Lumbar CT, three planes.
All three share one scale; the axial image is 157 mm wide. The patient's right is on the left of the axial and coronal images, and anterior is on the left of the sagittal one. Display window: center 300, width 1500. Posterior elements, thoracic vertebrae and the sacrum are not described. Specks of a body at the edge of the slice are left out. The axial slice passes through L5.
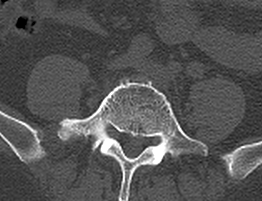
Image 1, axial: L5, about 210 HU.
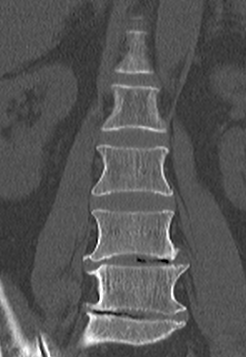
Image 2, coronal: L1, L2, L3, L4 and L5.
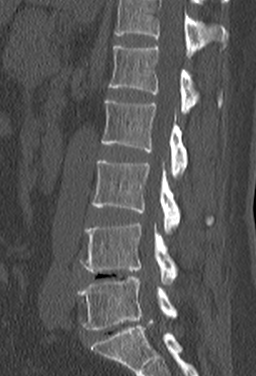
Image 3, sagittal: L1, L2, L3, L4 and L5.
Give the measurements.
The cancellous bone measures about 180 HU at L1, 170 HU at L2, 170 HU at L3, 170 HU at L4 and 190 HU at L5. Lordosis from the top of L1 to the bottom of L5 measures about 15°. Inside its endplates, L5 is about 28 mm high at the front, 23 mm centrally and 25 mm at the back. Inside its endplates, L2 is about 26 mm high at the front, 24 mm centrally and 26 mm at the back.